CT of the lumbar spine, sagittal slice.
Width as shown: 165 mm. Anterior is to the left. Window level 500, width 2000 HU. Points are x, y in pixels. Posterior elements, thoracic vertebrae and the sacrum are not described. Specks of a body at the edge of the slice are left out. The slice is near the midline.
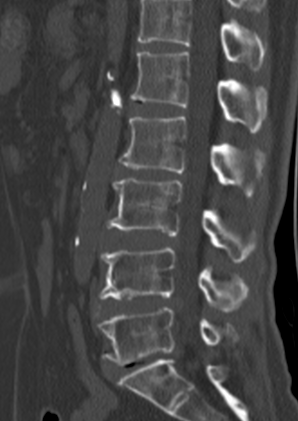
{"body of L1": "(160, 81)", "body of L2": "(155, 140)", "body of L3": "(145, 204)", "body of L4": "(138, 272)", "body of L5": "(147, 333)"}
Lumbar vertebral bodies on this slice: L1, L2, L3, L4 and L5. Lordosis from the top of L1 to the bottom of L5 measures about 15°. Inside its endplates, L4 is about 23 mm high at the front, 21 mm centrally and 24 mm at the back.